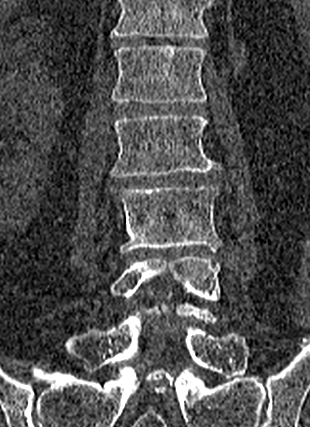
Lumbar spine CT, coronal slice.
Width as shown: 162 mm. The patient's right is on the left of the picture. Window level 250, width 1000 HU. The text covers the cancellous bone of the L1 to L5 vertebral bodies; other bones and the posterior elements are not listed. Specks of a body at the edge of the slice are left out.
The slice shows the L1, L2, L3 and L4 vertebral bodies. The cancellous bone measures about 170 HU at L1, 140 HU at L2 and 160 HU at L3.